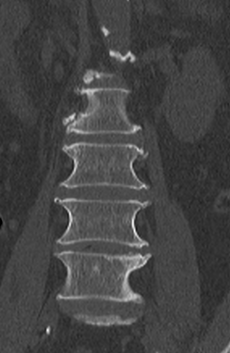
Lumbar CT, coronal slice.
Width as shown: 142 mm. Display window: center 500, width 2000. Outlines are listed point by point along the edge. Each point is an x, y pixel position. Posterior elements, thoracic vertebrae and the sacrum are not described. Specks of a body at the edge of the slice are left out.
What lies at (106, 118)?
The L2 body.
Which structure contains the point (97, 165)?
The L3 body.
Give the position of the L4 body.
Outline 67,200 140,203 132,219 132,226 141,242 140,247 108,239 92,238 62,244 61,238 66,235 72,223 71,213 61,204.
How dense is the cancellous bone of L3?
Mean attenuation inside L3: about 150 HU.